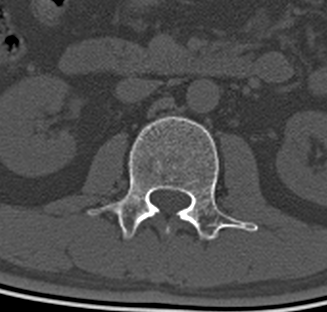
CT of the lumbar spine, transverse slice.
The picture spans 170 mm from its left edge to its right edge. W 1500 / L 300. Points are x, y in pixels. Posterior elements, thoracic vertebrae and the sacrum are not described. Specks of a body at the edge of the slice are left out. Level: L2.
{"body of L2": "(175, 153)"}
The slice cuts through the L2 vertebral body. The cancellous bone of L2 covers about 14.4 cm² here. The cancellous bone of L2 measures about 140 HU.